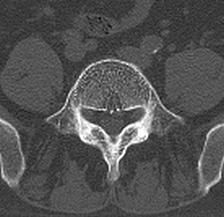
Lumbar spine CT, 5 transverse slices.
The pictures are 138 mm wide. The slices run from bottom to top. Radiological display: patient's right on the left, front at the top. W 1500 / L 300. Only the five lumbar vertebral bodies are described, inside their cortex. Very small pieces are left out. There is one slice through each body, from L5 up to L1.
Image 1, axial: L5, about 130 HU.
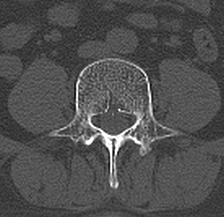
Image 2, axial: L4, about 110 HU.
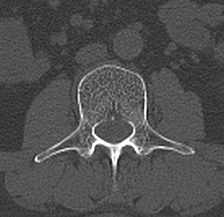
Image 3, axial: L3, about 100 HU.
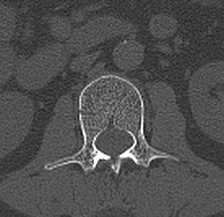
Image 4, axial: L2, about 120 HU.
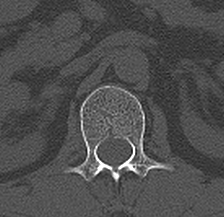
Image 5, axial: L1, about 120 HU.
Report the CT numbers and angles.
- Trabecular attenuation: 140 HU at L1, 130 HU at L2, 130 HU at L3, 120 HU at L4 and 140 HU at L5.